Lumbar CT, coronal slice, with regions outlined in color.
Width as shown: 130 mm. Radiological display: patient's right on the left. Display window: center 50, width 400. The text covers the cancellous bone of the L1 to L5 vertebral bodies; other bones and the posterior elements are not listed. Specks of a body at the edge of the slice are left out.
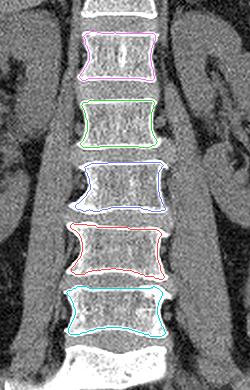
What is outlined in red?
The cancellous bone of the body of L4. The cancellous bone of L4 measures about 100 HU.
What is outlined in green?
The cancellous bone of the body of L2. Mean attenuation inside L2: about 100 HU.
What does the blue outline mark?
The body of L3. Mean attenuation inside L3: about 90 HU.
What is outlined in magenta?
The body of L1. Mean attenuation inside L1: about 130 HU.
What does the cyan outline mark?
The body of L5. Mean attenuation inside L5: about 110 HU.